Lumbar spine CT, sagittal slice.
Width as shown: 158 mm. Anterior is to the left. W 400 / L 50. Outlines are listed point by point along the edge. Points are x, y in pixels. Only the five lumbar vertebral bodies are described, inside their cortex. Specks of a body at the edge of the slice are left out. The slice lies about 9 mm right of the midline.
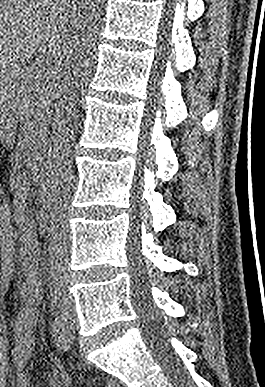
- The slice shows the L1, L2, L3, L4 and L5 vertebral bodies.
- The cancellous bone measures about 150 HU at L1, 170 HU at L2, 170 HU at L3, 180 HU at L4 and 160 HU at L5.
L1 vertebral body: outline 101,46 121,53 150,53 143,97 123,89 93,86 100,70.
The L2 vertebral body is at outline 89,100 110,107 129,108 140,105 139,118 135,121 133,150 112,144 82,144 88,129.
Position of the L3 vertebral body: outline 78,159 102,164 122,164 126,160 133,160 125,195 127,204 75,204 82,185 82,171.
The L4 vertebral body is at outline 121,217 126,217 122,242 125,262 85,263 74,266 77,243 72,223 114,222.
Position of the L5 vertebral body: outline 119,278 127,278 127,303 132,316 114,316 84,333 73,288 109,284.